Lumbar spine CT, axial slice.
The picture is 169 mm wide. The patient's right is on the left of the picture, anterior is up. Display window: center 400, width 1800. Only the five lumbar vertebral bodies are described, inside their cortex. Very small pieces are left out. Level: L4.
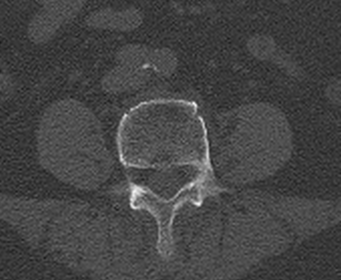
The L4 vertebral body is shown. Cross-sectional area of the cancellous bone of L4: about 11.5 cm². Trabecular attenuation at L4 is about 60 HU.